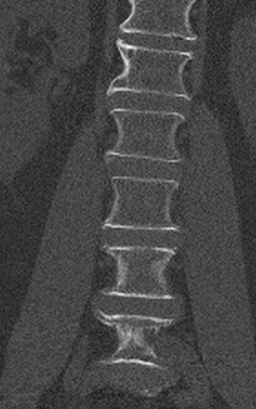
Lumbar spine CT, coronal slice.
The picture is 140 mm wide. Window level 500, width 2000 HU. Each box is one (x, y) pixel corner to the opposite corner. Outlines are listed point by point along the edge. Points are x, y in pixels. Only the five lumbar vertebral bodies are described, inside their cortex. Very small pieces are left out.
Body of L1: box (115, 45) to (189, 95).
The body of L2 is at box (114, 110) to (181, 160).
Position of the body of L3: box (109, 178) to (177, 230).
Body of L4: box (106, 247) to (170, 297).
Position of the body of L5: outline 102,315 106,317 117,317 127,315 130,317 144,317 159,321 169,321 169,324 159,327 144,327 137,333 137,341 145,346 147,351 154,356 156,362 153,362 149,356 141,359 118,359 114,361 113,358 119,352 121,347 126,342 126,339 130,335 130,331 126,327 124,327 122,329 114,324 106,322 101,319.
- Lumbar vertebral bodies on this slice: L1, L2, L3, L4 and L5.
- Trabecular attenuation: 70 HU at L1, 80 HU at L2, 80 HU at L3 and 80 HU at L4.